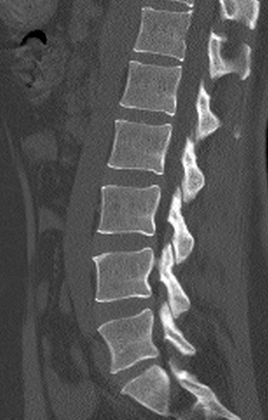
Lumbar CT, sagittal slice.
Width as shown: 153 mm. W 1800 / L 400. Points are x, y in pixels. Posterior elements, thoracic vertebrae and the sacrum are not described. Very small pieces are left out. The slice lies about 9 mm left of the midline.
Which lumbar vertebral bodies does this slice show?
L1, L2, L3, L4 and L5.
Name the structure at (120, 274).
The body of L4.
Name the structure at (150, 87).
The body of L1.
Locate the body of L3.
(125, 209).
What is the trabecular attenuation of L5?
Mean attenuation inside L5: about 280 HU.